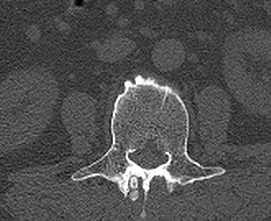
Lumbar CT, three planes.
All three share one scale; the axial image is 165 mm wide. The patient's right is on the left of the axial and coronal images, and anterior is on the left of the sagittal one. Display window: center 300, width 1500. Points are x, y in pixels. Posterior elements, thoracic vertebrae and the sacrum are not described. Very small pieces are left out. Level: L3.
Image 1, axial: L3 vertebral body at (146, 111).
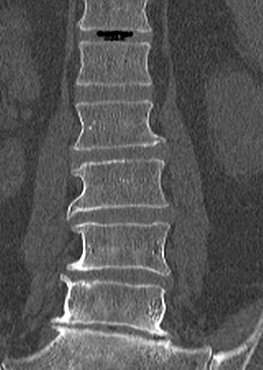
Image 2, coronal: L1 vertebral body at (102, 63); L2 vertebral body at (108, 125); L3 vertebral body at (135, 182); L4 vertebral body at (118, 245); L5 vertebral body at (103, 302).
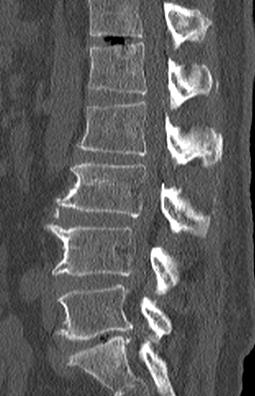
Image 3, sagittal: L1 vertebral body at (118, 69); L2 vertebral body at (117, 129); L3 vertebral body at (102, 187); L4 vertebral body at (89, 250); L5 vertebral body at (92, 312).
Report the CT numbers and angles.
- The cancellous bone measures about 140 HU at L1, 130 HU at L2, 140 HU at L3, 150 HU at L4 and 160 HU at L5.
- The angle between the upper endplate of L1 and the lower endplate of L5 is under 10°.
- Heights of L4 within the cortex: about 27 mm anterior, 27 mm central, 28 mm posterior.
- Heights of L2 within the cortex: about 26 mm anterior, 26 mm central, 30 mm posterior.